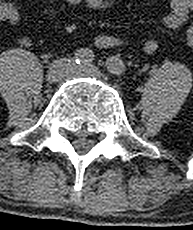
Lumbar spine CT, 5 axial slices.
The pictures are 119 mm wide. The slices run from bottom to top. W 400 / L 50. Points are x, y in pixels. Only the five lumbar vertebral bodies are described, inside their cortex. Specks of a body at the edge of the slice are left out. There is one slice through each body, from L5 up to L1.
Image 1, axial: body of L5 at (84, 104).
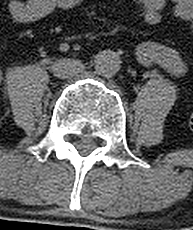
Image 2, axial: body of L4 at (90, 106).
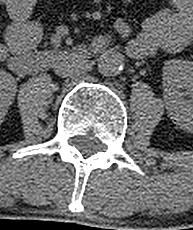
Image 3, axial: body of L3 at (94, 109).
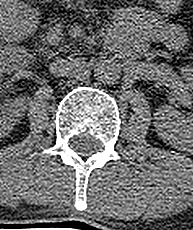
Image 4, axial: body of L2 at (88, 110).
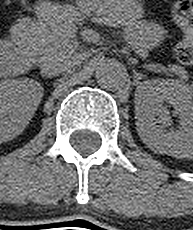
Image 5, axial: body of L1 at (86, 108).
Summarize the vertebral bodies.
- Trabecular attenuation: 120 HU at L1, 120 HU at L2, 110 HU at L3, 100 HU at L4 and 110 HU at L5.